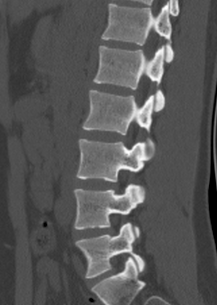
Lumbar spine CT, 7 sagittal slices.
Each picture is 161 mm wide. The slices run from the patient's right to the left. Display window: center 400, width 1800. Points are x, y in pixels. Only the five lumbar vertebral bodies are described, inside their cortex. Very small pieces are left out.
Image 1, 12 mm right of the midline: L1 vertebral body at (117, 66); L2 vertebral body at (112, 112); L3 vertebral body at (99, 160); L4 vertebral body at (93, 204); L5 vertebral body at (98, 248).
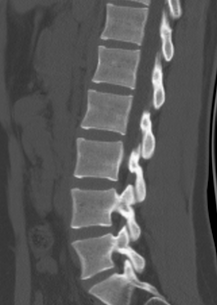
Image 2, 8 mm right of the midline: L1 vertebral body at (116, 66); L2 vertebral body at (107, 110); L3 vertebral body at (98, 159); L4 vertebral body at (91, 206); L5 vertebral body at (94, 251).
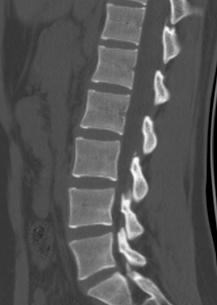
Image 3, 4 mm right of the midline: L1 vertebral body at (115, 63); L2 vertebral body at (105, 110); L3 vertebral body at (94, 158); L4 vertebral body at (88, 206); L5 vertebral body at (93, 253).
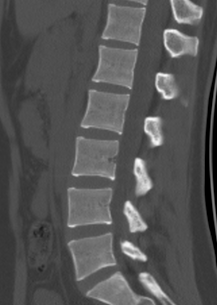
Image 4, near the midline: L1 vertebral body at (116, 65); L2 vertebral body at (105, 110); L3 vertebral body at (92, 156); L4 vertebral body at (86, 205); L5 vertebral body at (91, 252).
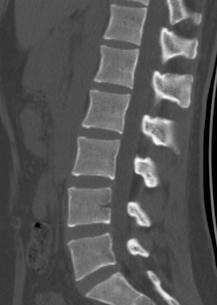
Image 5, 4 mm left of the midline: L1 vertebral body at (117, 67); L2 vertebral body at (107, 111); L3 vertebral body at (95, 157); L4 vertebral body at (85, 204); L5 vertebral body at (88, 253).
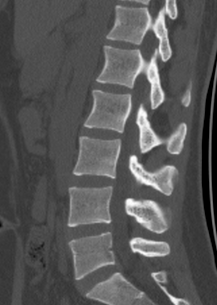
Image 6, 8 mm left of the midline: L1 vertebral body at (122, 64); L2 vertebral body at (110, 110); L3 vertebral body at (98, 156); L4 vertebral body at (87, 205); L5 vertebral body at (89, 252).
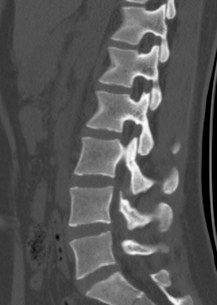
Image 7, 12 mm left of the midline: L1 vertebral body at (128, 64); L2 vertebral body at (115, 106); L3 vertebral body at (99, 157); L4 vertebral body at (89, 205); L5 vertebral body at (90, 251).
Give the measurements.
The cancellous bone measures about 280 HU at L1, 280 HU at L2, 280 HU at L3, 280 HU at L4 and 280 HU at L5. Lordosis from the top of L1 to the bottom of L5 measures about 30°. Inside its endplates, L1 is about 26 mm high at the front, 25 mm centrally and 28 mm at the back. Heights of L5 within the cortex: about 28 mm anterior, 20 mm central, 21 mm posterior.